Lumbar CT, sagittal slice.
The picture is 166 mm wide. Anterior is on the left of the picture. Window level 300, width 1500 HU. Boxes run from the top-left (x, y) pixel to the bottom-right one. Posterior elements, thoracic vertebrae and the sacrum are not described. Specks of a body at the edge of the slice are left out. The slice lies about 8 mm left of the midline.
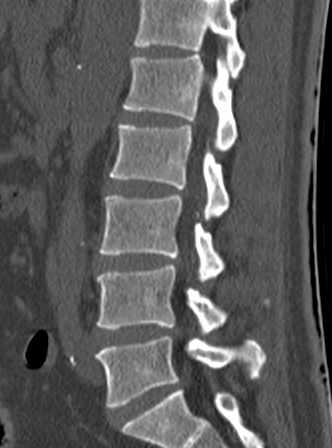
The slice cuts through L1, L2, L3, L4 and L5. Trabecular attenuation: 270 HU at L1, 260 HU at L2, 260 HU at L3, 260 HU at L4 and 280 HU at L5.
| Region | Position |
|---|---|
| L1 body | box (127, 57) to (200, 119) |
| L2 body | box (113, 127) to (188, 186) |
| L3 body | box (103, 197) to (178, 255) |
| L4 body | box (101, 267) to (173, 327) |
| L5 body | box (100, 339) to (175, 406) |